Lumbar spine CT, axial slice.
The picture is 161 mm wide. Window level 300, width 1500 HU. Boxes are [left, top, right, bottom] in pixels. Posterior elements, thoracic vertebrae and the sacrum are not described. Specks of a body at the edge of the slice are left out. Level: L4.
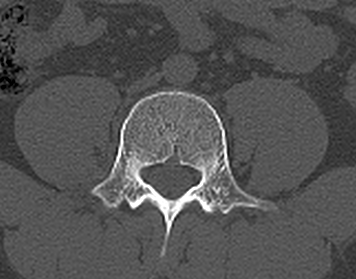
The slice cuts through the L4 vertebral body. It measures about 47 mm across and 34 mm from front to back on this slice. Trabecular attenuation at L4 is about 190 HU.
{"L4 vertebral body": "box [121, 94, 225, 169]"}